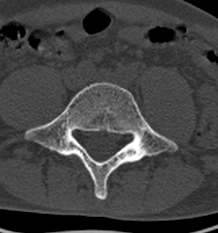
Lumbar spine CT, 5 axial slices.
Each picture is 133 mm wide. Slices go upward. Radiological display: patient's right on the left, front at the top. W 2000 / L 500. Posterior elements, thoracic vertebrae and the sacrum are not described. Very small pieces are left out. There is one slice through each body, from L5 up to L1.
Image 1, axial: L5, about 240 HU.
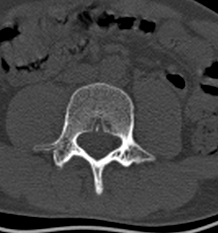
Image 2, axial: L4, about 230 HU.
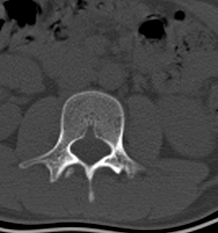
Image 3, axial: L3, about 220 HU.
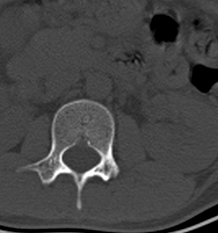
Image 4, axial: L2, about 210 HU.
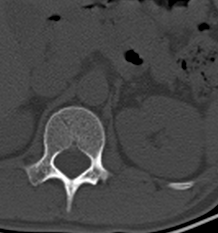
Image 5, axial: L1, about 220 HU.
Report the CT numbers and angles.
- Trabecular attenuation: 220 HU at L1, 220 HU at L2, 220 HU at L3, 230 HU at L4 and 250 HU at L5.